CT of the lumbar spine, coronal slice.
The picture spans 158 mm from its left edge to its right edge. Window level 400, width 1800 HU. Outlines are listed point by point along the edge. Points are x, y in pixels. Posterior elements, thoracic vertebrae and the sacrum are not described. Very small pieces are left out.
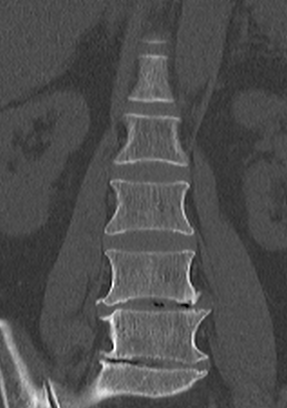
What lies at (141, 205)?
The L3 body.
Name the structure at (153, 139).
The L2 body.
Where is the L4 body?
Outline 110,249 127,253 191,250 187,273 193,296 132,295 107,304 115,283.
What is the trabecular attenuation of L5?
The cancellous bone of L5 measures about 200 HU.